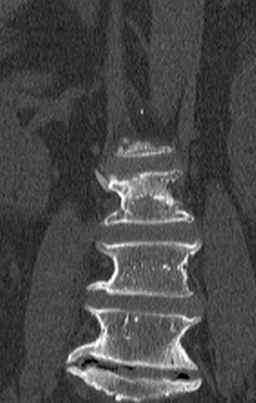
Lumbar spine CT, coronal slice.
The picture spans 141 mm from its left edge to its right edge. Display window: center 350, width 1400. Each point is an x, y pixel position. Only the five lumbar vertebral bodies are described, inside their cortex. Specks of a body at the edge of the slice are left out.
Lumbar vertebral bodies on this slice: L2, L3, L4 and L5. The cancellous bone measures about 280 HU at L3, 150 HU at L4 and 150 HU at L5.
The L2 body appears in 2 pieces: (141, 151); (154, 150).
Position of the L3 body: (142, 200).
Position of the L4 body: (154, 268).
Position of the L5 body: (151, 339).